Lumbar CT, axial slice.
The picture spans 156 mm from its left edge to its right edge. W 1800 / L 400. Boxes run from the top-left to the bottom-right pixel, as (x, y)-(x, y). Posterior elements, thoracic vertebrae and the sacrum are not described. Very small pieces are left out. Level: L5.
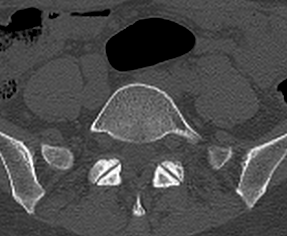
{"L5 vertebral body": "box (95, 86)-(185, 141)"}
The L5 vertebral body is shown. Here it is about 49 mm across and 30 mm from front to back. The cancellous bone of L5 measures about 230 HU.